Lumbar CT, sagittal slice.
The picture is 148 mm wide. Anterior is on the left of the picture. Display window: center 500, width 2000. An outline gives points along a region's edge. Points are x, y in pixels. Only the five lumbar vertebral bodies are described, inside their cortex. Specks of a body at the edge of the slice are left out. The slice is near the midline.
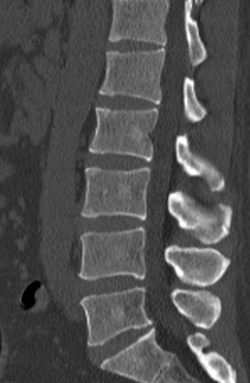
Findings: Lumbar vertebral bodies on this slice: L1, L2, L3, L4 and L5. The cancellous bone measures about 260 HU at L1, 270 HU at L2, 260 HU at L3, 250 HU at L4 and 250 HU at L5. Lordosis from the top of L1 to the bottom of L5 measures about 20°.
Position of the L1 vertebral body: outline (159, 51) (163, 55) (157, 82) (158, 101) (102, 92) (109, 74) (109, 52).
The L2 vertebral body is at outline (98, 109) (155, 111) (153, 126) (146, 134) (150, 156) (92, 151) (99, 128).
The L3 vertebral body is at outline (90, 168) (110, 172) (146, 170) (146, 186) (138, 193) (145, 202) (145, 215) (85, 216).
The L4 vertebral body is at outline (128, 231) (143, 231) (143, 276) (116, 273) (92, 280) (84, 278) (82, 236).
Position of the L5 vertebral body: outline (137, 289) (143, 290) (141, 308) (147, 324) (143, 327) (127, 327) (99, 345) (91, 345) (91, 327) (82, 302) (90, 296) (113, 295).